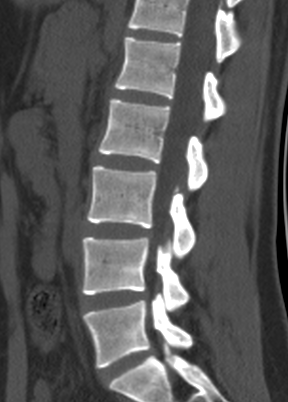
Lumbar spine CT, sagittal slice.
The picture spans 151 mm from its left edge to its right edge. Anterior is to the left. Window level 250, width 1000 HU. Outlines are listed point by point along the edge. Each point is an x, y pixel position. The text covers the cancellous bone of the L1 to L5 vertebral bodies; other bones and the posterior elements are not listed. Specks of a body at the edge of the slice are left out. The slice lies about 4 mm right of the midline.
The slice cuts through L1, L2, L3, L4 and L5. Lordosis from the top of L1 to the bottom of L5 measures about 30°.
Position of the body of L1: outline 129,39 179,46 175,66 169,71 173,75 169,95 118,85 129,61.
Position of the body of L2: outline 115,100 121,104 143,104 167,109 159,137 161,142 157,160 143,154 105,150 104,141 110,133 112,104.
Position of the body of L3: outline 97,167 117,173 152,175 148,197 149,225 91,218 97,190.
Body of L4: outline 88,239 145,241 139,267 142,288 87,291.
Position of the body of L5: outline 135,304 144,306 140,327 147,345 144,348 133,348 100,365 97,337 87,316 101,310 131,308.